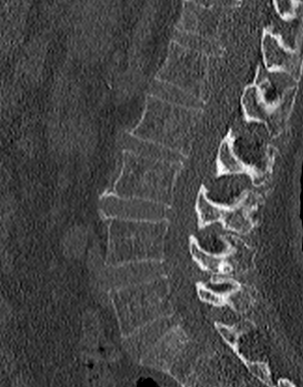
CT of the lumbar spine, sagittal slice.
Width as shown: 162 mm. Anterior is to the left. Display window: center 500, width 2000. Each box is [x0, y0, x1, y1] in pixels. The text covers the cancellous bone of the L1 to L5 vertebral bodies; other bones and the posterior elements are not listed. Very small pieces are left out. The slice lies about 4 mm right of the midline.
{"body of L1": "box [158, 42, 220, 101]", "body of L2": "box [136, 95, 202, 155]", "body of L3": "box [112, 151, 181, 205]", "body of L4": "box [106, 218, 166, 267]", "body of L5": "box [110, 277, 172, 338]"}
Lumbar vertebral bodies on this slice: L1, L2, L3, L4 and L5. Trabecular attenuation: 60 HU at L1, 90 HU at L2, 80 HU at L3, 60 HU at L4 and 90 HU at L5. Lordosis from the top of L1 to the bottom of L5 measures about 45°. Heights of L2 within the cortex: about 24 mm anterior, 23 mm central, 26 mm posterior.